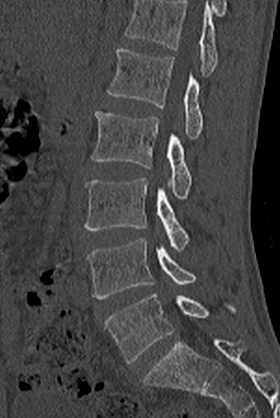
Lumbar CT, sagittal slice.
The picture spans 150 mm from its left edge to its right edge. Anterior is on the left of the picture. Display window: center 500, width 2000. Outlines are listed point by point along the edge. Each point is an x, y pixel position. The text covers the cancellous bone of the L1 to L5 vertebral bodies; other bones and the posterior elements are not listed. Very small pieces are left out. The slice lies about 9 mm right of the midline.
{"body of L1": "outline 119,50 144,57 172,57 161,107 144,98 108,92 119,68", "body of L2": "outline 99,115 124,115 128,119 158,121 149,150 148,167 134,160 93,158 100,141", "body of L3": "outline 138,180 145,181 141,207 144,227 87,226 91,216 87,184 130,184", "body of L4": "outline 134,242 145,242 145,264 152,283 127,286 97,298 89,255", "body of L5": "outline 153,296 172,331 161,335 129,362 115,336 106,327 107,321"}
The slice shows the L1, L2, L3, L4 and L5 vertebral bodies. Trabecular attenuation: 140 HU at L1, 150 HU at L2, 150 HU at L3, 150 HU at L4 and 200 HU at L5.